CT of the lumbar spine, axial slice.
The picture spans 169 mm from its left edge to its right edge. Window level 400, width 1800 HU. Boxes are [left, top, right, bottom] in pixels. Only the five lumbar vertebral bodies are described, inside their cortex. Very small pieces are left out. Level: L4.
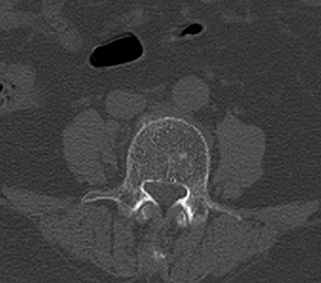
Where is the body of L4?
Box [128, 119, 207, 193].
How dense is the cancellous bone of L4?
Trabecular attenuation at L4 is about 80 HU.